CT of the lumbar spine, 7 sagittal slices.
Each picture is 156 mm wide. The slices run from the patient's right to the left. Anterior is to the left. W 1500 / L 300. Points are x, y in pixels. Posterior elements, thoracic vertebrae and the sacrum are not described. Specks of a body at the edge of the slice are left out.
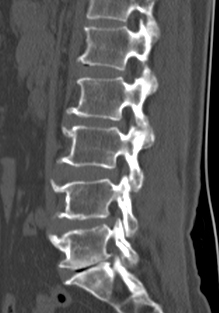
Image 1, 12 mm right of the midline: body of L1 at (107, 47); body of L2 at (101, 98); body of L3 at (94, 146); body of L4 at (88, 199); body of L5 at (83, 246).
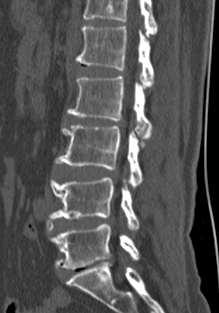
Image 2, 8 mm right of the midline: body of L1 at (104, 46); body of L2 at (101, 98); body of L3 at (93, 146); body of L4 at (87, 198); body of L5 at (86, 246).
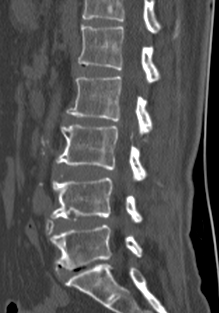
Image 3, 4 mm right of the midline: body of L1 at (101, 46); body of L2 at (97, 97); body of L3 at (88, 146); body of L4 at (87, 198); body of L5 at (85, 246).
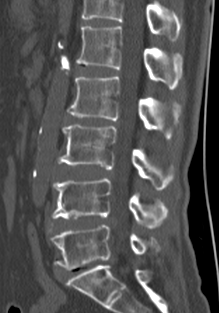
Image 4, near the midline: body of L1 at (99, 44); body of L2 at (95, 95); body of L3 at (88, 145); body of L4 at (81, 197); body of L5 at (85, 245).
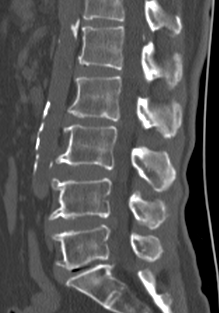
Image 5, 4 mm left of the midline: body of L1 at (101, 47); body of L2 at (97, 97); body of L3 at (91, 145); body of L4 at (82, 197); body of L5 at (84, 245).
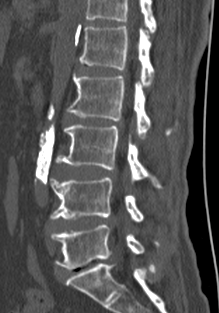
Image 6, 8 mm left of the midline: body of L1 at (105, 47); body of L2 at (98, 97); body of L3 at (94, 146); body of L4 at (81, 197); body of L5 at (87, 244).
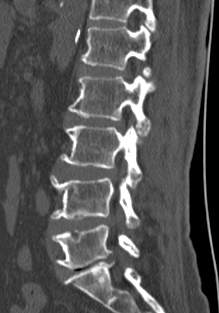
Image 7, 12 mm left of the midline: body of L1 at (108, 48); body of L2 at (104, 98); body of L3 at (94, 146); body of L4 at (85, 197); body of L5 at (84, 247).
Trabecular attenuation: 130 HU at L1, 120 HU at L2, 120 HU at L3, 100 HU at L4 and 120 HU at L5. Lordosis from the top of L1 to the bottom of L5 measures about 15°. Inside its endplates, L4 is about 23 mm high at the front, 21 mm centrally and 24 mm at the back. Heights of L5 within the cortex: about 24 mm anterior, 20 mm central, 22 mm posterior.